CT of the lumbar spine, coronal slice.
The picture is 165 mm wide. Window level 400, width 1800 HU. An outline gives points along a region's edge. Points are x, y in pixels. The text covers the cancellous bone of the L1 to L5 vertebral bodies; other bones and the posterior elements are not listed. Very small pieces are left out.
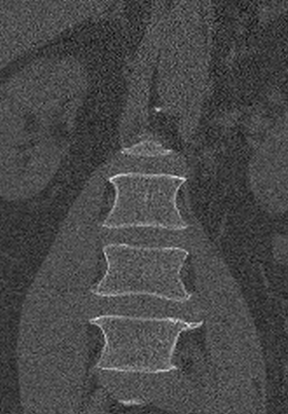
Findings: The slice shows the L2, L3, L4 and L5 vertebral bodies. Trabecular attenuation: 120 HU at L3, 110 HU at L4 and 120 HU at L5.
Position of the body of L2: outline 144,143 152,143 156,146 160,146 167,153 162,155 134,155 127,151 133,146 138,146.
The body of L3 is at outline 117,176 183,178 174,193 174,207 185,226 171,228 140,223 107,227 105,224 118,199 118,189 112,180.
The body of L4 is at outline 108,246 186,251 178,278 188,298 179,302 154,293 94,293 109,271 105,250.
Body of L5: outline 103,317 184,322 186,328 178,334 171,350 171,367 166,370 101,368 99,364 106,347 106,334 92,321.